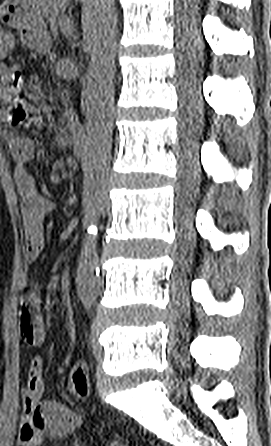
Lumbar spine CT, sagittal slice.
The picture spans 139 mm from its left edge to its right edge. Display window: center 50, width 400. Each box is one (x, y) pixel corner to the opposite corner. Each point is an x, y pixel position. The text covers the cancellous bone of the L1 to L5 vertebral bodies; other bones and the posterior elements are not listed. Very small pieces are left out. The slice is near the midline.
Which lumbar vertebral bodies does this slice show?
L1, L2, L3, L4 and L5.
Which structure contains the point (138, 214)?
The L3 vertebral body.
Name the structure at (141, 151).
The L2 vertebral body.
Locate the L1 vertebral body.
Box (122, 58) to (174, 107).